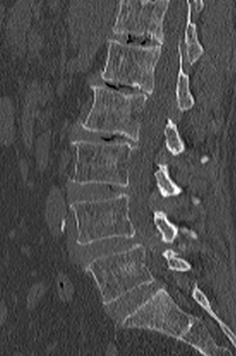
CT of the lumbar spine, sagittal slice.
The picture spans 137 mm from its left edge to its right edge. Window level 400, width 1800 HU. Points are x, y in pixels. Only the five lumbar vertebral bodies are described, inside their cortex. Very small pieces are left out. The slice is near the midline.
The slice cuts through L1, L2, L3, L4 and L5. The cancellous bone measures about 120 HU at L1, 120 HU at L2, 70 HU at L3, 80 HU at L4 and 120 HU at L5. The angle between the upper endplate of L1 and the lower endplate of L5 is about 35°. Inside its endplates, L1 is about 22 mm high at the front, 20 mm centrally and 26 mm at the back.
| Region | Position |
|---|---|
| body of L1 | (125, 64) |
| body of L2 | (107, 116) |
| body of L3 | (97, 164) |
| body of L4 | (97, 219) |
| body of L5 | (117, 273) |